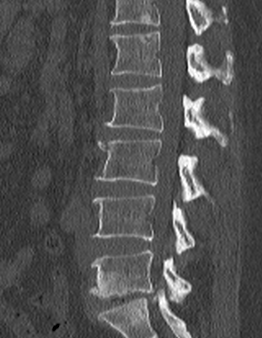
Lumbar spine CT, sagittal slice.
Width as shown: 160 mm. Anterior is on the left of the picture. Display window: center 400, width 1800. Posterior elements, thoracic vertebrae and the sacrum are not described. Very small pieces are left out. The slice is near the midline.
Findings: Lumbar vertebral bodies on this slice: L1, L2, L3, L4 and L5. Trabecular attenuation: 180 HU at L1, 140 HU at L2, 120 HU at L3, 140 HU at L4 and 210 HU at L5. Heights of L2 within the cortex: about 24 mm anterior, 21 mm central, 27 mm posterior.